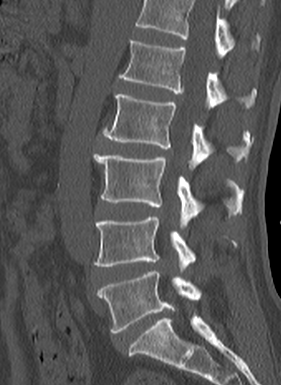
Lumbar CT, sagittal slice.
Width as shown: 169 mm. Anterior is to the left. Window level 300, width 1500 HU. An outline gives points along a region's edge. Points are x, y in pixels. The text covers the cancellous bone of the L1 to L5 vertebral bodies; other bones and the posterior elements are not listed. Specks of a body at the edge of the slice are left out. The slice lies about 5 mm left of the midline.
The L1 vertebral body is at outline 133,43 183,50 176,71 179,79 178,91 160,84 141,83 124,77 131,67 134,57.
Position of the L2 vertebral body: outline 119,96 137,102 173,105 166,125 168,147 152,142 118,141 106,135 117,123.
The L3 vertebral body is at outline 104,157 118,157 131,162 162,159 164,164 157,187 159,204 142,200 116,202 106,200 104,194 107,190 107,163.
Position of the L4 vertebral body: outline 153,218 157,222 152,238 152,250 157,258 155,260 140,257 99,265 102,254 100,223 145,223.
Position of the L5 vertebral body: outline 153,273 157,273 157,298 166,308 148,312 123,329 114,331 114,313 107,299 101,296 101,290 116,283 139,280.
- The slice cuts through L1, L2, L3, L4 and L5.
- Trabecular attenuation: 180 HU at L1, 180 HU at L2, 170 HU at L3, 170 HU at L4 and 180 HU at L5.